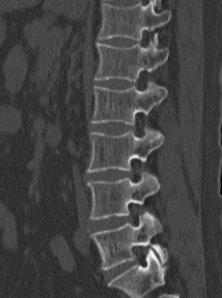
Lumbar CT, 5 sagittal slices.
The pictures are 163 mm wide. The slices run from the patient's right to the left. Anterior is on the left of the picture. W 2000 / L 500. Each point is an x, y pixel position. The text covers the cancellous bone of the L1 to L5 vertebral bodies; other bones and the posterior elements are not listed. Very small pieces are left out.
Image 1, 12 mm right of the midline: L1 vertebral body at (117, 63); L2 vertebral body at (111, 105); L3 vertebral body at (109, 152); L4 vertebral body at (111, 198); L5 vertebral body at (115, 245).
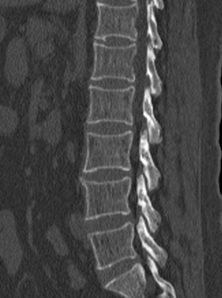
Image 2, 6 mm right of the midline: L1 vertebral body at (112, 62); L2 vertebral body at (107, 105); L3 vertebral body at (109, 151); L4 vertebral body at (110, 197); L5 vertebral body at (109, 246).
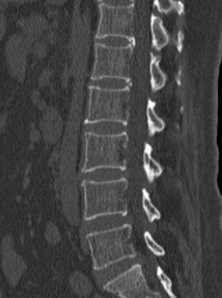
Image 3, near the midline: L1 vertebral body at (110, 61); L2 vertebral body at (105, 105); L3 vertebral body at (102, 151); L4 vertebral body at (102, 197); L5 vertebral body at (107, 246).
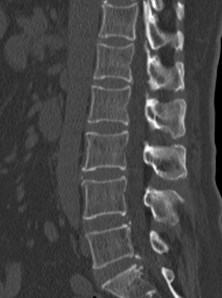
Image 4, 6 mm left of the midline: L1 vertebral body at (113, 62); L2 vertebral body at (108, 105); L3 vertebral body at (104, 151); L4 vertebral body at (101, 197); L5 vertebral body at (109, 245).
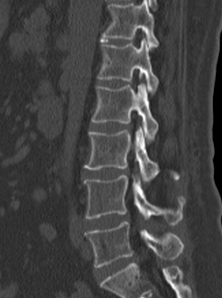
Image 5, 12 mm left of the midline: L1 vertebral body at (120, 60); L2 vertebral body at (114, 105); L3 vertebral body at (109, 150); L4 vertebral body at (105, 197); L5 vertebral body at (108, 244).
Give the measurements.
- The cancellous bone measures about 140 HU at L1, 140 HU at L2, 130 HU at L3, 120 HU at L4 and 130 HU at L5.
- Lordosis from the top of L1 to the bottom of L5 measures about 25°.
- Inside its endplates, L5 is about 26 mm high at the front, 21 mm centrally and 22 mm at the back.
- Heights of L1 within the cortex: about 25 mm anterior, 21 mm central, 23 mm posterior.